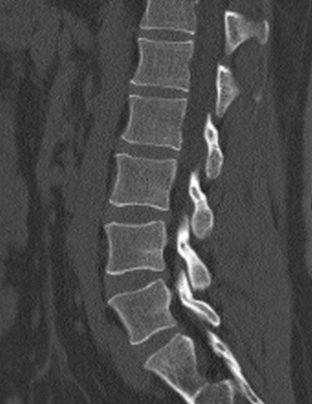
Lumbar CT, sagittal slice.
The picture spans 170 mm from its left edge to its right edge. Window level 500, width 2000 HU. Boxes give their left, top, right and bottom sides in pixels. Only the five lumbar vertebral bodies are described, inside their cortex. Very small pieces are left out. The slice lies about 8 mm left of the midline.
Lumbar vertebral bodies on this slice: L1, L2, L3, L4 and L5. Trabecular attenuation: 200 HU at L1, 200 HU at L2, 200 HU at L3, 220 HU at L4 and 190 HU at L5.
The body of L1 is at box left=134, top=40, right=192, bottom=89.
The body of L2 is at box left=124, top=97, right=185, bottom=147.
Position of the body of L3: box left=111, top=155, right=174, bottom=209.
Body of L4: box left=108, top=222, right=163, bottom=272.
The body of L5 is at box left=111, top=282, right=173, bottom=343.